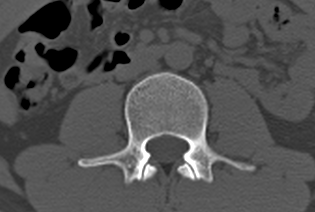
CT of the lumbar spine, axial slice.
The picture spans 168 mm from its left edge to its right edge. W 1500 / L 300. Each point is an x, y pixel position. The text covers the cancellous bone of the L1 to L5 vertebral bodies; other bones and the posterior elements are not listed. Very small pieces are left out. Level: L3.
- The L3 vertebral body is shown.
- Here it is about 42 mm across and 36 mm from front to back.
- The cancellous bone of L3 measures about 210 HU.
Body of L3: (164, 104).